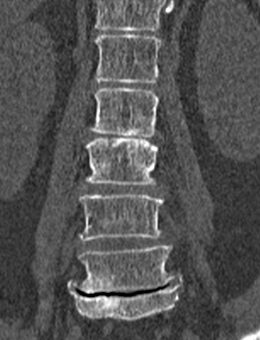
Lumbar CT, coronal slice.
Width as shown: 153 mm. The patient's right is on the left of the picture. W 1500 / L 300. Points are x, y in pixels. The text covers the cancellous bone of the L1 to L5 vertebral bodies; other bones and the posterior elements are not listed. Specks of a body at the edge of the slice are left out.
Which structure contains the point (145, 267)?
The body of L5.
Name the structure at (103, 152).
The body of L3.
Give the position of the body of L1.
(112, 67).
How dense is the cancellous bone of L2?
Mean attenuation inside L2: about 160 HU.